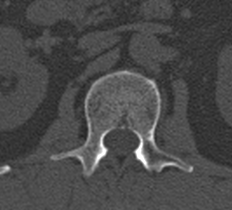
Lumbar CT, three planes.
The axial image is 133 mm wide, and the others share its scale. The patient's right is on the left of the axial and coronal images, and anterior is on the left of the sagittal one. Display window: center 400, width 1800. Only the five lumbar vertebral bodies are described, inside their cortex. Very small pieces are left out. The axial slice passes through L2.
Image 1, axial: L2, about 170 HU.
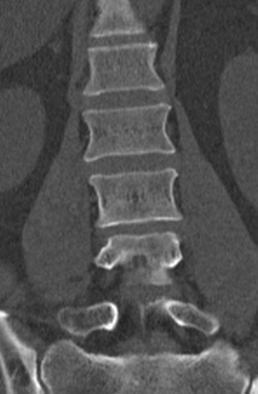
Image 2, coronal: L1, L2, L3, L4 and L5.
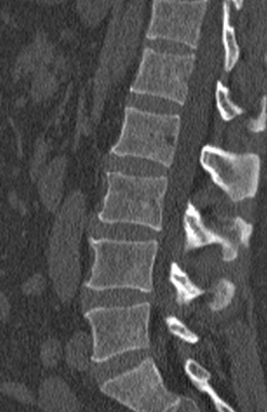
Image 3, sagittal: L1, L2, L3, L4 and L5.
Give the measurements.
Trabecular attenuation: 180 HU at L1, 170 HU at L2, 160 HU at L3, 150 HU at L4 and 160 HU at L5. Lordosis from the top of L1 to the bottom of L5 measures about 25°. Inside its endplates, L2 is about 28 mm high at the front, 25 mm centrally and 28 mm at the back. Inside its endplates, L3 is about 27 mm high at the front, 25 mm centrally and 28 mm at the back.